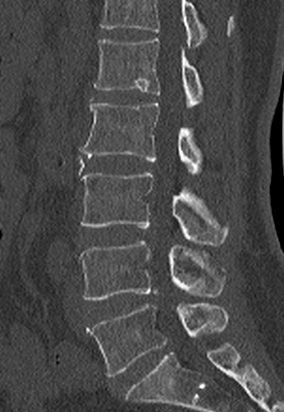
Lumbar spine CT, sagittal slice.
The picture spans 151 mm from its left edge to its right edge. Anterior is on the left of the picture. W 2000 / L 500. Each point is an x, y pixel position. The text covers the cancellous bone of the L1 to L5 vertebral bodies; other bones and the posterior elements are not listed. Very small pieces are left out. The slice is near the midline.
- The slice cuts through L1, L2, L3, L4 and L5.
- Trabecular attenuation: 170 HU at L1, 160 HU at L2, 130 HU at L3, 140 HU at L4 and 150 HU at L5.
- The angle between the upper endplate of L1 and the lower endplate of L5 is about 35°.
The L1 body is at (125, 65).
L2 body: (117, 129).
Position of the L3 body: (110, 199).
The L4 body is at (108, 269).
Position of the L5 body: (122, 339).